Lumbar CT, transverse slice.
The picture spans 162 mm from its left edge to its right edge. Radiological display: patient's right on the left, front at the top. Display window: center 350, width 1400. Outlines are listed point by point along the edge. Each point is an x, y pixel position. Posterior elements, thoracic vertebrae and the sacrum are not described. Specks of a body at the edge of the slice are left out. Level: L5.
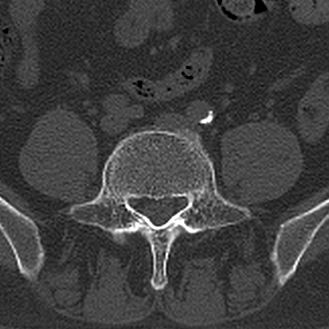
Findings: The slice cuts through the L5 vertebral body. Cross-sectional area of the cancellous bone of L5: about 14.2 cm².
L5 body: outline 146,133 167,133 195,145 211,165 215,197 194,202 183,192 105,200 105,172 115,150.